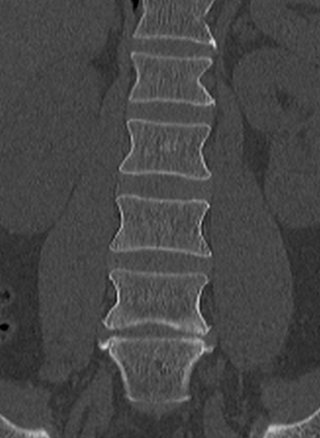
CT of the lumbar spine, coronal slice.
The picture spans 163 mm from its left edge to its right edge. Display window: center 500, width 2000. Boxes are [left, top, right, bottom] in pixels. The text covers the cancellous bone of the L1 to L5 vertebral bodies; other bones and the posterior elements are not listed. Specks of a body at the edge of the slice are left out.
Position of the body of L1: box [132, 54, 210, 104].
Position of the body of L2: box [122, 121, 208, 178].
The body of L3 is at box [111, 195, 209, 257].
Position of the body of L4: box [106, 270, 205, 331].
Body of L5: box [107, 339, 203, 400].
The slice shows the L1, L2, L3, L4 and L5 vertebral bodies.